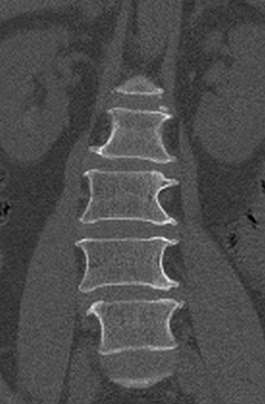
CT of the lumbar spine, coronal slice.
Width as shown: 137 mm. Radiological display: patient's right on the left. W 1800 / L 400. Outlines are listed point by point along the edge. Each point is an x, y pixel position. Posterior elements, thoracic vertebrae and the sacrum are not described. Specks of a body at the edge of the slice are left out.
The L1 vertebral body is at outline 137,82 142,82 155,89 157,93 124,91 126,87.
Position of the L2 vertebral body: outline 114,109 163,114 157,128 157,136 168,160 160,162 148,158 104,156 101,150 107,146 116,130 116,120 112,114.
L3 vertebral body: outline 91,171 159,175 166,184 156,193 156,201 167,221 101,218 85,222 92,200.
Position of the L4 vertebral body: outline 157,239 168,243 160,257 162,272 170,283 168,287 145,282 117,282 104,283 89,291 81,289 89,263 83,241.
The L5 vertebral body is at outline 141,301 180,305 168,318 172,347 144,345 102,352 104,328 94,307 104,302.
Findings: The slice cuts through L1, L2, L3, L4 and L5.